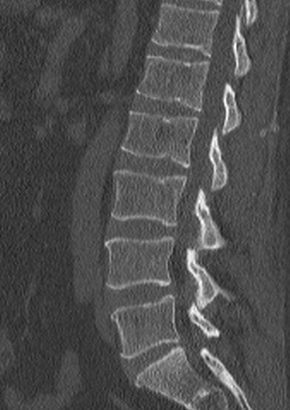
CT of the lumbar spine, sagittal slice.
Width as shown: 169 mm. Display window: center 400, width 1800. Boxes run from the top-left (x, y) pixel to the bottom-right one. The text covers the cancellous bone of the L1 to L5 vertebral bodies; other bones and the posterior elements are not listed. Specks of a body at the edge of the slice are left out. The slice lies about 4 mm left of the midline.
The slice cuts through L1, L2, L3, L4 and L5. Trabecular attenuation: 130 HU at L1, 120 HU at L2, 130 HU at L3, 140 HU at L4 and 130 HU at L5. The angle between the upper endplate of L1 and the lower endplate of L5 is about 25°.
Position of the L1 body: box (139, 57) to (206, 109).
Position of the L2 body: box (124, 113) to (196, 164).
Position of the L3 body: box (113, 171) to (184, 224).
Position of the L4 body: box (108, 240) to (171, 288).
Position of the L5 body: box (113, 297) to (176, 357).